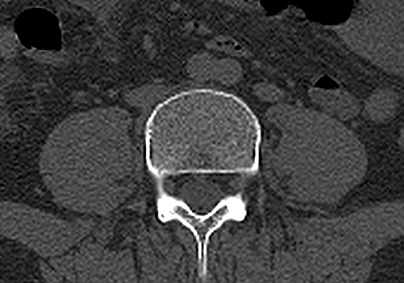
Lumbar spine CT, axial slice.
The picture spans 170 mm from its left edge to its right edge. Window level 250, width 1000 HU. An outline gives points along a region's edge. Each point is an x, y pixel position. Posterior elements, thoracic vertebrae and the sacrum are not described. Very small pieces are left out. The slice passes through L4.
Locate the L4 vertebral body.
Outline 193,92 224,94 245,106 257,128 252,169 160,174 152,168 149,127 156,111.
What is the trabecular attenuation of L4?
Mean attenuation inside L4: about 130 HU.